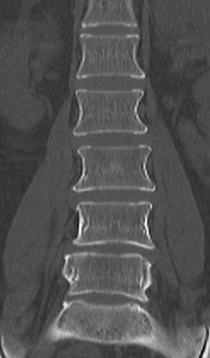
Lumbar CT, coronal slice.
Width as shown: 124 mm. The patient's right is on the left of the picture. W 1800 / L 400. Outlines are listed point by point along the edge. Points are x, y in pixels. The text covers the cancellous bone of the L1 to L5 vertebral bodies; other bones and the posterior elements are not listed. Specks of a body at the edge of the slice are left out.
Findings: Lumbar vertebral bodies on this slice: L1, L2, L3, L4 and L5. Trabecular attenuation: 140 HU at L1, 140 HU at L2, 140 HU at L3, 140 HU at L4 and 150 HU at L5.
Position of the L1 body: outline (84, 35) (136, 36) (134, 60) (142, 77) (105, 74) (80, 78) (79, 72) (85, 55) (82, 39).
Position of the L2 body: outline (79, 91) (88, 93) (130, 93) (139, 91) (141, 95) (135, 108) (135, 113) (145, 131) (143, 133) (98, 132) (76, 135) (75, 131) (82, 114).
L3 body: outline (115, 147) (149, 148) (144, 171) (154, 188) (76, 189) (85, 169) (79, 151).
Position of the L4 body: outline (81, 203) (149, 203) (145, 228) (152, 246) (129, 241) (78, 243).
Position of the L5 body: outline (73, 255) (140, 257) (149, 264) (143, 298) (125, 293) (72, 292) (67, 258).